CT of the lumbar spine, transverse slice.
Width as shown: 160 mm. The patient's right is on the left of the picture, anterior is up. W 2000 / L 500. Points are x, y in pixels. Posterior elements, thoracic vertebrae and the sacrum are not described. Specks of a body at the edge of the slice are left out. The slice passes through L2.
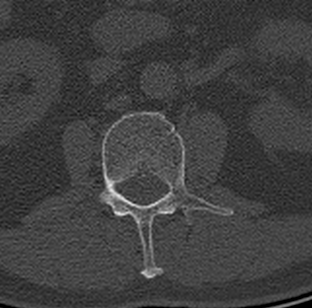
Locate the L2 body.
(143, 143).
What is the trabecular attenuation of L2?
Trabecular attenuation at L2 is about 120 HU.